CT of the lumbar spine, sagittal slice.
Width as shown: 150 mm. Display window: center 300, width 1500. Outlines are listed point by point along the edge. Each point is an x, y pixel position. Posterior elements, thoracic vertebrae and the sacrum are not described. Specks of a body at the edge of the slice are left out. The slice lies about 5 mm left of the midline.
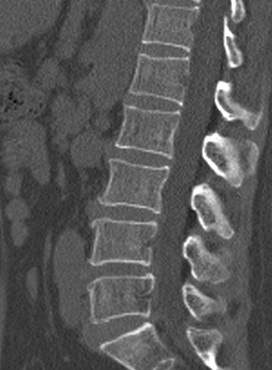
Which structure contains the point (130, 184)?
The L3 body.
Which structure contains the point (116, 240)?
The L4 body.
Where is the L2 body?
Outline (128, 108) (150, 114) (177, 114) (177, 125) (169, 136) (170, 155) (119, 146).
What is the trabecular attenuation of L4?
Mean attenuation inside L4: about 140 HU.